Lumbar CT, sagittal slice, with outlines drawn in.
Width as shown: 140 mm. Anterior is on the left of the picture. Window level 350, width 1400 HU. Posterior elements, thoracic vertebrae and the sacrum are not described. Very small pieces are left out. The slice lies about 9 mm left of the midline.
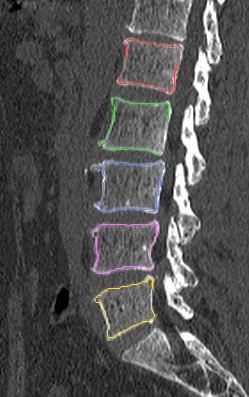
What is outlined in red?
The cancellous bone of the L1 vertebral body. The cancellous bone of L1 measures about 180 HU.
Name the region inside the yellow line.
The L5 vertebral body.
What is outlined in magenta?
The cancellous bone of the L4 vertebral body. Trabecular attenuation at L4 is about 150 HU.
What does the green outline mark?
The cancellous bone of the L2 vertebral body.
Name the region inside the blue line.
The L3 vertebral body.